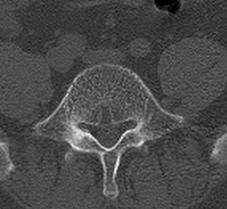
Lumbar CT, 5 axial slices.
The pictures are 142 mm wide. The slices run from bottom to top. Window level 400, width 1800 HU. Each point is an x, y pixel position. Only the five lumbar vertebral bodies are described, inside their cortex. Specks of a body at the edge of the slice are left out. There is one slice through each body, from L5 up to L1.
Image 1, axial: body of L5 at (107, 92).
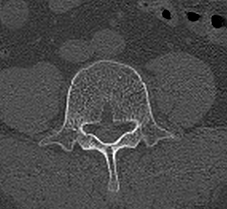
Image 2, axial: body of L4 at (105, 81).
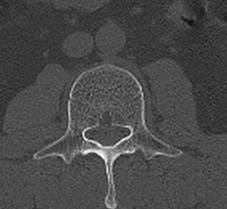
Image 3, axial: body of L3 at (105, 89).
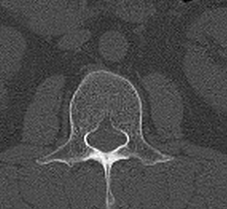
Image 4, axial: body of L2 at (101, 95).
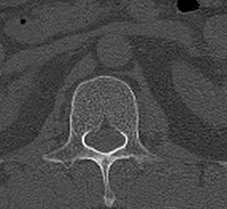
Image 5, axial: body of L1 at (105, 100).
The cancellous bone measures about 100 HU at L1, 100 HU at L2, 90 HU at L3, 80 HU at L4 and 100 HU at L5.